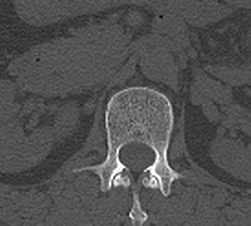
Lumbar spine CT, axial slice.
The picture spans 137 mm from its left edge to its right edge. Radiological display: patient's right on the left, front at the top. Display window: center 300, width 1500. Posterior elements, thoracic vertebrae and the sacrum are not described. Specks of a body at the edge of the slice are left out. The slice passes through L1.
- The L1 vertebral body is shown.
- Cross-sectional area of the cancellous bone of L1: about 9.2 cm².
- The cancellous bone of L1 measures about 180 HU.